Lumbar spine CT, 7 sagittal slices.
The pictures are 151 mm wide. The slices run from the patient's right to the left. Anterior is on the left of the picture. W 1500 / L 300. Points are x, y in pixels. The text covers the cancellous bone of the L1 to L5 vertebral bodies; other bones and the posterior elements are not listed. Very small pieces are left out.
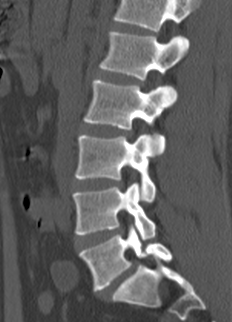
Image 1, 12 mm right of the midline: L1 vertebral body at (132, 54); L2 vertebral body at (112, 104); L3 vertebral body at (99, 157); L4 vertebral body at (97, 210); L5 vertebral body at (105, 259).
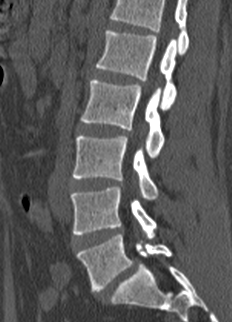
Image 2, 8 mm right of the midline: L1 vertebral body at (127, 53); L2 vertebral body at (110, 104); L3 vertebral body at (98, 157); L4 vertebral body at (92, 209); L5 vertebral body at (104, 261).
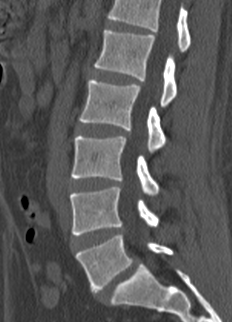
Image 3, 4 mm right of the midline: L1 vertebral body at (126, 53); L2 vertebral body at (107, 104); L3 vertebral body at (96, 157); L4 vertebral body at (91, 209); L5 vertebral body at (101, 262).
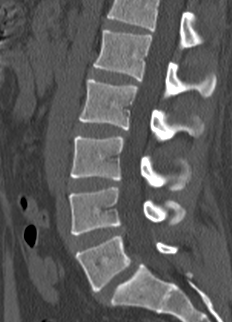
Image 4, near the midline: L1 vertebral body at (121, 52); L2 vertebral body at (103, 99); L3 vertebral body at (94, 157); L4 vertebral body at (86, 216); L5 vertebral body at (100, 262).
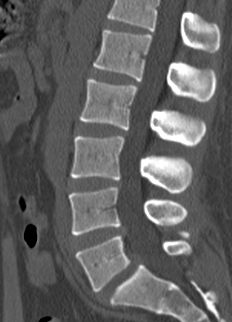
Image 5, 4 mm left of the midline: L1 vertebral body at (120, 52); L2 vertebral body at (104, 104); L3 vertebral body at (95, 157); L4 vertebral body at (87, 214); L5 vertebral body at (100, 262).
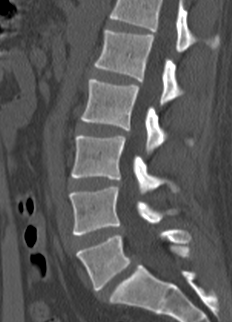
Image 6, 8 mm left of the midline: L1 vertebral body at (126, 53); L2 vertebral body at (109, 104); L3 vertebral body at (97, 156); L4 vertebral body at (92, 209); L5 vertebral body at (102, 261).
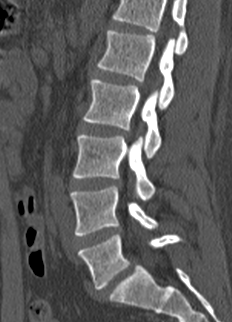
Image 7, 12 mm left of the midline: L1 vertebral body at (129, 54); L2 vertebral body at (112, 104); L3 vertebral body at (98, 155); L4 vertebral body at (94, 209); L5 vertebral body at (105, 260).
Trabecular attenuation: 270 HU at L1, 280 HU at L2, 280 HU at L3, 270 HU at L4 and 300 HU at L5. The angle between the upper endplate of L1 and the lower endplate of L5 is about 40°. Inside its endplates, L4 is about 26 mm high at the front, 21 mm centrally and 24 mm at the back. Inside its endplates, L3 is about 25 mm high at the front, 24 mm centrally and 24 mm at the back.